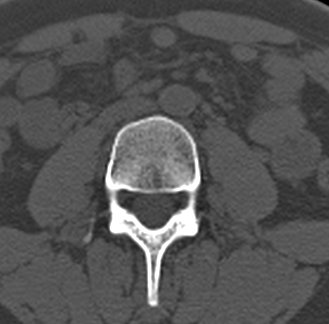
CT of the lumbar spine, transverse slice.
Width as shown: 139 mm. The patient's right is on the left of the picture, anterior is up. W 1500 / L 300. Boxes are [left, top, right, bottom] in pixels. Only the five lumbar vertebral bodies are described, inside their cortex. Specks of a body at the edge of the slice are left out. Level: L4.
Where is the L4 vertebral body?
Box [110, 120, 196, 191].
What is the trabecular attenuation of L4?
Trabecular attenuation at L4 is about 290 HU.